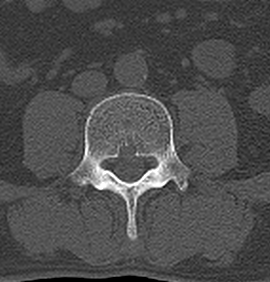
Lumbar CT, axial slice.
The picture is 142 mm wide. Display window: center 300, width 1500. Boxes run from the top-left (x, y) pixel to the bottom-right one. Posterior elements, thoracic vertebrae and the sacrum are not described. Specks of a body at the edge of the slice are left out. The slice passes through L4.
The L4 vertebral body is shown. Cross-sectional area of the cancellous bone of L4: about 11.7 cm².
{"body of L4": "box (87, 94) to (171, 159)"}